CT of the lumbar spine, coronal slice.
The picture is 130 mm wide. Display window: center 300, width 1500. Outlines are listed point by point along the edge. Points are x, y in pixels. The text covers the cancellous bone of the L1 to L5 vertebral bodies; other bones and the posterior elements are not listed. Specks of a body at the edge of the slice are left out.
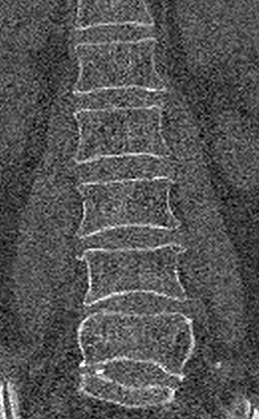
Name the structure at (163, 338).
The L5 vertebral body.
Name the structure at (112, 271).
The L4 vertebral body.
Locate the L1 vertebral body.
Outline 149,39 153,40 151,64 161,91 137,85 77,91 83,70 78,45.
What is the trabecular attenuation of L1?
Mean attenuation inside L1: about 80 HU.